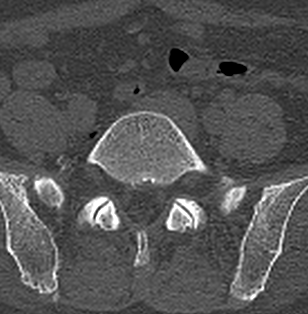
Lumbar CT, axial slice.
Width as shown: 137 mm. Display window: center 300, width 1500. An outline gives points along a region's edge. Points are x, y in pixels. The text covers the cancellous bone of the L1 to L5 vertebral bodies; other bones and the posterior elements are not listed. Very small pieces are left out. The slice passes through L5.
The slice cuts through the L5 vertebral body. It measures about 46 mm across and 30 mm from front to back on this slice.
L5 body: outline 136,114 167,118 183,136 197,166 169,181 132,181 93,161 111,128.